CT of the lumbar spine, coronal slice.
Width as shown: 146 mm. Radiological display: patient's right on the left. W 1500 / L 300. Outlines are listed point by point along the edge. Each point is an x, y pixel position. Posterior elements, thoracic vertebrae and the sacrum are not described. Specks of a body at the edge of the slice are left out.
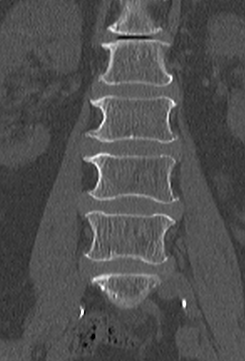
The slice cuts through L1, L2, L3, L4 and L5. The cancellous bone measures about 90 HU at L1, 80 HU at L2, 70 HU at L3, 70 HU at L4 and 80 HU at L5.
The L1 vertebral body is at outline 157,41 163,43 159,58 162,68 170,79 167,85 111,84 105,81 104,77 109,73 112,64 112,52 108,45.
L2 vertebral body: outline 104,98 170,99 167,124 173,139 102,140 91,134 98,133 107,118 100,104.
L3 vertebral body: outline 102,155 118,159 170,157 172,202 165,204 138,194 97,199 93,195 102,175 94,159.
Position of the L4 vertebral body: outline 92,212 105,216 123,214 141,217 164,216 170,219 171,223 162,234 164,262 153,264 132,254 113,255 102,260 90,259 89,254 95,242 95,229 87,216.
Position of the L5 vertebral body: outline 112,275 143,275 156,281 139,299 124,303 97,280.